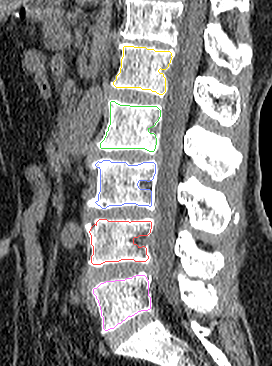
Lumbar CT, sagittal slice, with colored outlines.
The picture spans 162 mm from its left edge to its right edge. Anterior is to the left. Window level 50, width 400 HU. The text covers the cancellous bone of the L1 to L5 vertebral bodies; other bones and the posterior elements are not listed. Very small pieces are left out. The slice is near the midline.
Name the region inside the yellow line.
The L1 body. The cancellous bone of L1 measures about 150 HU.
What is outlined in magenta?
The L5 body. The cancellous bone of L5 measures about 170 HU.
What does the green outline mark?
The cancellous bone of the L2 body. Trabecular attenuation at L2 is about 210 HU.
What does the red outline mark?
The L4 body. Mean attenuation inside L4: about 160 HU.
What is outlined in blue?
The cancellous bone of the L3 body.